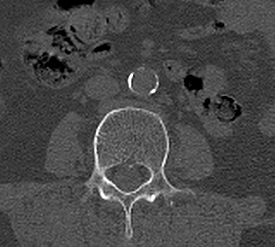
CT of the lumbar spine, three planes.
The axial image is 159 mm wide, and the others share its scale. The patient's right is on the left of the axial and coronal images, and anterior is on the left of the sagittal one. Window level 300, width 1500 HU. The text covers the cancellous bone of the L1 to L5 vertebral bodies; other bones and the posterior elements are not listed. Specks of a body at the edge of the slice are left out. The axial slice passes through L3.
Image 1, axial: L3, about 70 HU.
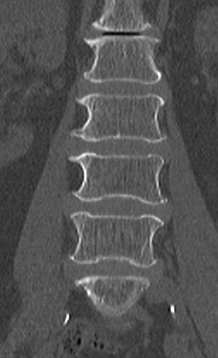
Image 2, coronal: L1, L2, L3, L4 and L5.
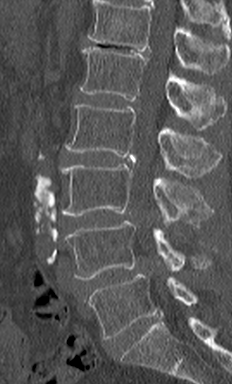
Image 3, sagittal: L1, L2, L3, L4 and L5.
Summary: The cancellous bone measures about 90 HU at L1, 80 HU at L2, 70 HU at L3, 80 HU at L4 and 110 HU at L5. Lordosis from the top of L1 to the bottom of L5 measures about 35°. Inside its endplates, L4 is about 28 mm high at the front, 22 mm centrally and 24 mm at the back. Heights of L1 within the cortex: about 26 mm anterior, 23 mm central, 26 mm posterior.